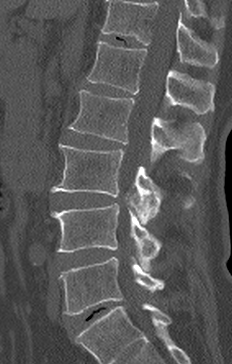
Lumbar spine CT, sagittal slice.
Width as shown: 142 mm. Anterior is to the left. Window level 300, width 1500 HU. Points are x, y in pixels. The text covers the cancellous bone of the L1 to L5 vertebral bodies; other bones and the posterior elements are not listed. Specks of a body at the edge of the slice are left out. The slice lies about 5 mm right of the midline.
Lumbar vertebral bodies on this slice: L1, L2, L3, L4 and L5. The cancellous bone measures about 90 HU at L1, 90 HU at L2, 90 HU at L3, 100 HU at L4 and 110 HU at L5. Lordosis from the top of L1 to the bottom of L5 measures about 25°.
L1 body: (117, 66).
L2 body: (102, 116).
L3 body: (85, 170).
Position of the L4 body: (80, 228).
Position of the L5 body: (85, 286).